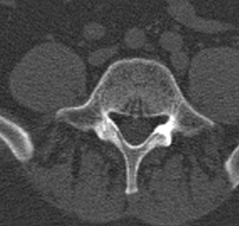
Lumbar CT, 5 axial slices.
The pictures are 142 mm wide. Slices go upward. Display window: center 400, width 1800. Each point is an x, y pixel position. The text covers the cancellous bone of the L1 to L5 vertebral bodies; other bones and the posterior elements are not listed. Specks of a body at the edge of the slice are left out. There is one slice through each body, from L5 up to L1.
Image 1, axial: L5 vertebral body at (146, 86).
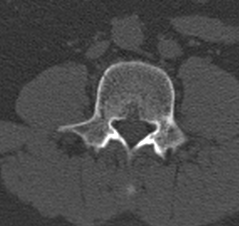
Image 2, axial: L4 vertebral body at (131, 86).
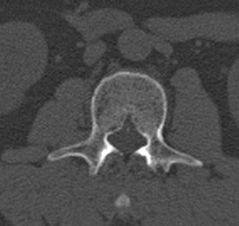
Image 3, axial: L3 vertebral body at (126, 94).
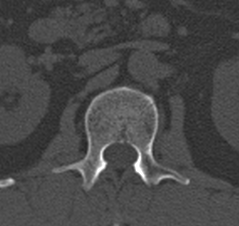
Image 4, axial: L2 vertebral body at (124, 114).
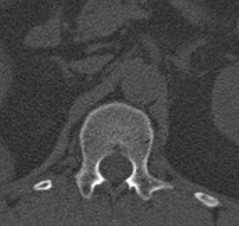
Image 5, axial: L1 vertebral body at (116, 124).
Summary: The cancellous bone measures about 180 HU at L1, 170 HU at L2, 160 HU at L3, 150 HU at L4 and 160 HU at L5.